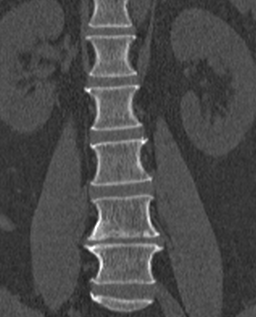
Lumbar spine CT, coronal slice.
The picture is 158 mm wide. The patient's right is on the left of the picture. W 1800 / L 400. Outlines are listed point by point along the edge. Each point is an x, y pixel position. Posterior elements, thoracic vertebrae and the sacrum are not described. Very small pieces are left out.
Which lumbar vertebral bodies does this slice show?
L1, L2, L3, L4 and L5.
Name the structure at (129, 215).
The body of L4.
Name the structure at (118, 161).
The body of L3.
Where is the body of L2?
Outline (130, 85) (135, 89) (129, 98) (129, 113) (137, 125) (100, 131) (95, 129) (100, 116) (100, 103) (90, 89) (122, 88).
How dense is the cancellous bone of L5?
Trabecular attenuation at L5 is about 170 HU.